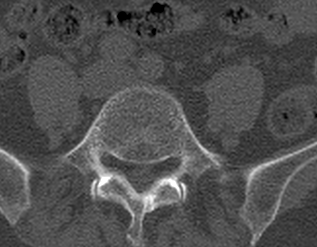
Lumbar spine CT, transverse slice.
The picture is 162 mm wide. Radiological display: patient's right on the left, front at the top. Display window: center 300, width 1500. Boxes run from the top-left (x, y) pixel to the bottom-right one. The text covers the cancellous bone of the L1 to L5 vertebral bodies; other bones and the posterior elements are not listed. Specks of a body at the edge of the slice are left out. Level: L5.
The L5 vertebral body is shown. It measures about 55 mm across and 36 mm from front to back on this slice. Mean attenuation inside L5: about 100 HU.
Position of the L5 body: box (87, 89) to (195, 159).